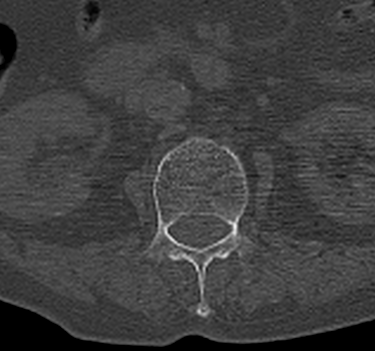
CT of the lumbar spine, axial slice.
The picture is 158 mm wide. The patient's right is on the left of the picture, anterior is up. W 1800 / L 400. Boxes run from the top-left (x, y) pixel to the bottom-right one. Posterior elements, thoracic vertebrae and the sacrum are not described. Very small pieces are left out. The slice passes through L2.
The slice cuts through the L2 vertebral body. The cancellous bone of L2 covers about 9.6 cm² here.
L2 body: box (158, 141) to (246, 222).